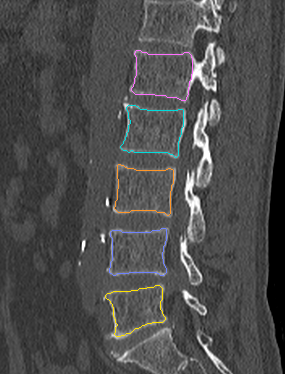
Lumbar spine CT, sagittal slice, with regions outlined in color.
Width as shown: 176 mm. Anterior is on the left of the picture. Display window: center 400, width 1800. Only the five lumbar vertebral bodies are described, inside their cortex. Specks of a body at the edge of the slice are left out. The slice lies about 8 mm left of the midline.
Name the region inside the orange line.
The body of L3.
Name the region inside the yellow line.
The body of L5. Mean attenuation inside L5: about 110 HU.
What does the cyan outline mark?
The body of L2. Trabecular attenuation at L2 is about 110 HU.
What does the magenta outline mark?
The cancellous bone of the body of L1. The cancellous bone of L1 measures about 100 HU.
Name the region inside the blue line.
The body of L4. Trabecular attenuation at L4 is about 110 HU.